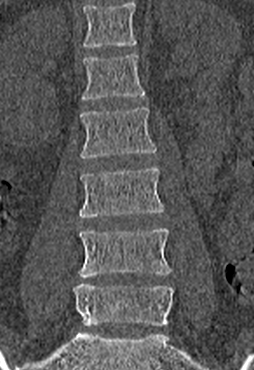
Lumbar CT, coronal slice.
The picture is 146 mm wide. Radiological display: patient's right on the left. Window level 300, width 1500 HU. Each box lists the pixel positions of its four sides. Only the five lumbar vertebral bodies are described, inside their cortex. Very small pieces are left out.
- The slice cuts through L1, L2, L3, L4 and L5.
- Trabecular attenuation: 160 HU at L1, 160 HU at L2, 170 HU at L3, 180 HU at L4 and 210 HU at L5.
Body of L1: box left=85, top=56, right=142, bottom=99.
The body of L2 is at box left=82, top=108, right=153, bottom=157.
Position of the body of L3: box left=82, top=171, right=162, bottom=216.
The body of L4 is at box left=82, top=230, right=169, bottom=276.
The body of L5 is at box left=76, top=286, right=171, bottom=324.